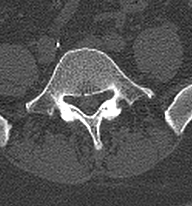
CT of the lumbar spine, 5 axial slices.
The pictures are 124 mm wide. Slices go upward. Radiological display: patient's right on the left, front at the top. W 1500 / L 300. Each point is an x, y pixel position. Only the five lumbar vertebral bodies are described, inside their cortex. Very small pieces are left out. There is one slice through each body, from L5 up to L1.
Image 1, axial: body of L5 at (80, 72).
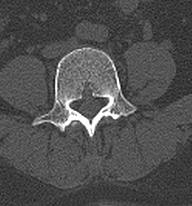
Image 2, axial: body of L4 at (82, 68).
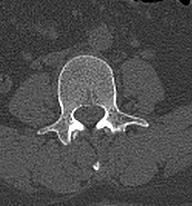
Image 3, axial: body of L3 at (86, 80).
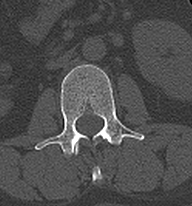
Image 4, axial: body of L2 at (86, 84).
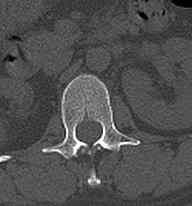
Image 5, axial: body of L1 at (85, 96).
- The cancellous bone measures about 230 HU at L1, 220 HU at L2, 220 HU at L3, 220 HU at L4 and 240 HU at L5.